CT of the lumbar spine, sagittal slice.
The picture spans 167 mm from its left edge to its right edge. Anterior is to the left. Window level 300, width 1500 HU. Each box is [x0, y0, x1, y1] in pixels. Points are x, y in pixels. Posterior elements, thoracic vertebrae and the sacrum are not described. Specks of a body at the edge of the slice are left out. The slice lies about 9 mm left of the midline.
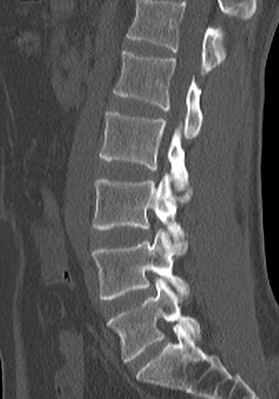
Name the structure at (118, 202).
The body of L3.
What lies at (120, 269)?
The body of L4.
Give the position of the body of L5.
Box [110, 300, 160, 360].
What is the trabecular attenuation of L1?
The cancellous bone of L1 measures about 160 HU.